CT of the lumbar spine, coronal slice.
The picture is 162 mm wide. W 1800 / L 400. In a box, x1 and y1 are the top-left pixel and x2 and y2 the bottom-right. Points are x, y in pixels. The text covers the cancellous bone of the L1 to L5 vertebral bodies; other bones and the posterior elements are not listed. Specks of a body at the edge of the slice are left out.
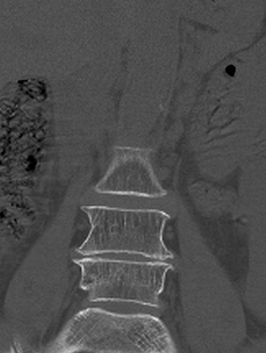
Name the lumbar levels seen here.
L3, L4 and L5.
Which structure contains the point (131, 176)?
The L3 vertebral body.
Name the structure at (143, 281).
The L5 vertebral body.
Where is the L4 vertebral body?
Box x1=85 y1=208 x2=166 y2=257.
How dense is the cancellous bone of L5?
Trabecular attenuation at L5 is about 140 HU.